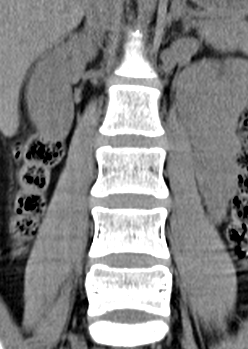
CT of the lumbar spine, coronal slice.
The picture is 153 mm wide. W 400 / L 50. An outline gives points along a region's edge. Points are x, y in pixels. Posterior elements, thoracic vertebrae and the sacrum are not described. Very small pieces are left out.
The slice cuts through L1, L2, L3, L4 and L5. The cancellous bone measures about 200 HU at L2, 190 HU at L3 and 220 HU at L4.
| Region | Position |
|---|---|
| body of L1 | outline 129,66 141,66 147,69 147,71 152,77 142,76 139,74 123,74 121,70 126,69 |
| body of L2 | outline 114,87 157,92 153,104 154,115 161,133 104,132 113,102 |
| body of L3 | outline 124,149 163,152 160,177 165,196 144,191 95,195 102,170 99,150 |
| body of L4 | outline 97,209 163,210 162,240 167,255 146,249 111,249 92,254 98,231 |
| body of L5 | outline 100,266 105,270 165,269 168,274 166,298 168,312 161,313 143,305 118,303 91,314 90,277 92,270 |